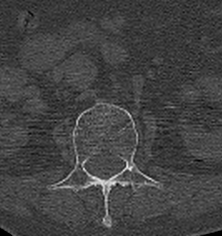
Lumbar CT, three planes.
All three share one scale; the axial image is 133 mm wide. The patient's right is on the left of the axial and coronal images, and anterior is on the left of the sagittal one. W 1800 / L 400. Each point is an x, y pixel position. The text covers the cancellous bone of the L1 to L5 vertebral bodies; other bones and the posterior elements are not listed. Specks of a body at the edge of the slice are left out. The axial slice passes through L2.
Image 1, axial: body of L2 at (104, 125).
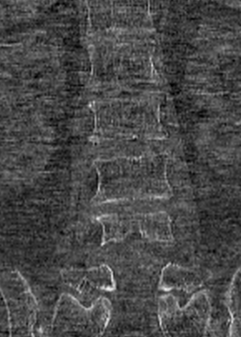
Image 2, coronal: body of L1 at (127, 63); body of L2 at (121, 119); body of L3 at (122, 177); body of L4 at (156, 224).
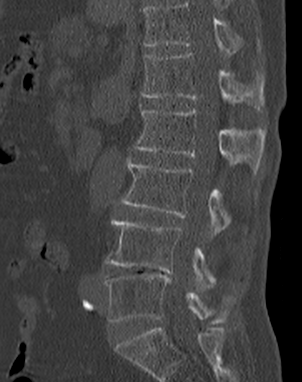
Image 3, sagittal: body of L1 at (166, 76); body of L2 at (164, 132); body of L3 at (162, 190); body of L4 at (147, 245); body of L5 at (131, 296).
Trabecular attenuation: 50 HU at L1, 40 HU at L2, 40 HU at L3, 40 HU at L4 and 40 HU at L5. The angle from the top of L1 to the bottom of L5 measures less than 10°. Heights of L2 within the cortex: about 22 mm anterior, 21 mm central, 24 mm posterior. Heights of L1 within the cortex: about 23 mm anterior, 22 mm central, 24 mm posterior.